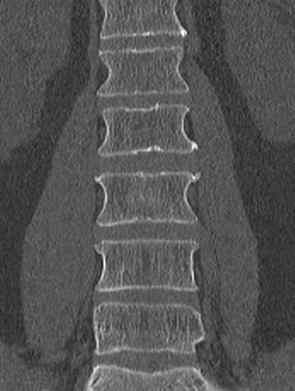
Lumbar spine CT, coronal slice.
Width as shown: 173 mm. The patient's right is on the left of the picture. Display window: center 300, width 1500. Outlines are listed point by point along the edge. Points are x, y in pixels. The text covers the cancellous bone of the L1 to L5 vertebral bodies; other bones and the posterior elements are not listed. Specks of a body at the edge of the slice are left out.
The L1 body is at outline 176,46 181,49 177,72 185,92 100,95 110,79 110,67 103,52.
The L2 body is at outline 160,107 187,109 182,117 182,133 192,144 191,151 146,148 117,155 100,154 109,135 106,110.
The L3 body is at outline 171,173 192,175 193,182 184,190 184,200 195,221 135,219 105,225 97,222 107,204 107,190 100,177.
The L4 body is at outline 107,241 195,243 191,256 194,288 99,289 105,273 105,256 98,247, except outline 143,258 152,258 154,260 153,267 142,267.
The L5 body is at outline 104,305 181,305 198,314 200,332 190,351 99,351 96,311.
The slice cuts through L1, L2, L3, L4 and L5. The cancellous bone measures about 90 HU at L1, 70 HU at L2, 110 HU at L3, 110 HU at L4 and 100 HU at L5.